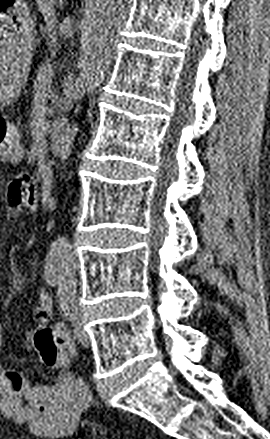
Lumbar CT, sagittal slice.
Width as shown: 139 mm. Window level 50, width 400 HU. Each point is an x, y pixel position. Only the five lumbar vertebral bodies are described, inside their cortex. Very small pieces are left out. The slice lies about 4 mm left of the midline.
L1 vertebral body: (139, 74).
Position of the L2 vertebral body: (121, 136).
The L3 vertebral body is at (107, 203).
The L4 vertebral body is at (105, 273).
L5 vertebral body: (118, 341).
The slice cuts through L1, L2, L3, L4 and L5. Trabecular attenuation: 80 HU at L1, 90 HU at L2, 60 HU at L3, 60 HU at L4 and 70 HU at L5. The angle between the upper endplate of L1 and the lower endplate of L5 is about 40°.